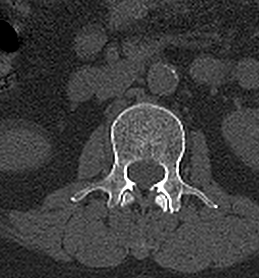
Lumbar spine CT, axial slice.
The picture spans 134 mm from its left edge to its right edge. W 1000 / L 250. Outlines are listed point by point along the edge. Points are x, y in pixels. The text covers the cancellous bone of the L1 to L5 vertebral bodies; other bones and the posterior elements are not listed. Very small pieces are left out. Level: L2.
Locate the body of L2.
Outline (141, 104) (167, 111) (180, 122) (184, 150) (175, 170) (150, 153) (118, 167) (112, 126) (126, 111).
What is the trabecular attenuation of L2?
Trabecular attenuation at L2 is about 140 HU.